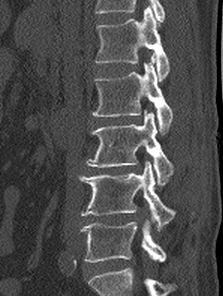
Lumbar CT, 7 sagittal slices.
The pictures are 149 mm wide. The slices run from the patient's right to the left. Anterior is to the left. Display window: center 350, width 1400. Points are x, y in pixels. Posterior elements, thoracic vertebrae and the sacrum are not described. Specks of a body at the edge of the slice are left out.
Image 1, 12 mm right of the midline: L1 body at (120, 41); L2 body at (119, 96); L3 body at (118, 145); L4 body at (116, 193); L5 body at (105, 241).
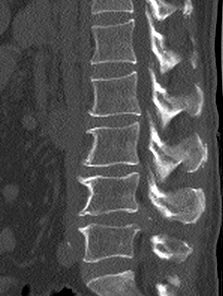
Image 2, 8 mm right of the midline: L1 body at (114, 44); L2 body at (114, 96); L3 body at (117, 144); L4 body at (110, 193); L5 body at (103, 241).
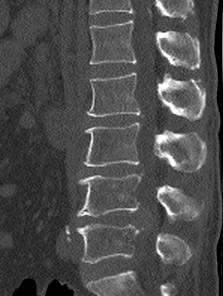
Image 3, 4 mm right of the midline: L1 body at (111, 43); L2 body at (111, 96); L3 body at (112, 144); L4 body at (106, 193); L5 body at (102, 241).
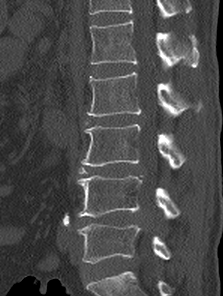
Image 4, near the midline: L1 body at (111, 43); L2 body at (111, 96); L3 body at (110, 144); L4 body at (105, 194); L5 body at (102, 241).
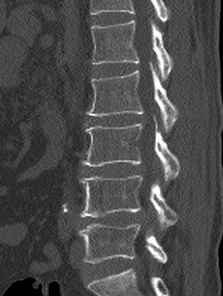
Image 5, 4 mm left of the midline: L1 body at (113, 43); L2 body at (115, 95); L3 body at (110, 144); L4 body at (108, 194); L5 body at (103, 241).
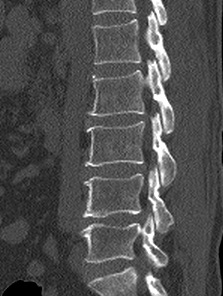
Image 6, 8 mm left of the midline: L1 body at (116, 43); L2 body at (117, 95); L3 body at (110, 144); L4 body at (107, 196); L5 body at (106, 242).
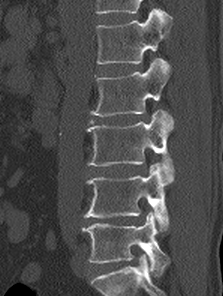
Image 7, 12 mm left of the midline: L1 body at (124, 43); L2 body at (121, 95); L3 body at (114, 144); L4 body at (113, 196); L5 body at (110, 242).
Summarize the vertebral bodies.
The cancellous bone measures about 120 HU at L1, 120 HU at L2, 110 HU at L3, 100 HU at L4 and 110 HU at L5. The angle from the top of L1 to the bottom of L5 measures less than 10°. Heights of L3 within the cortex: about 25 mm anterior, 22 mm central, 24 mm posterior. Heights of L1 within the cortex: about 24 mm anterior, 23 mm central, 25 mm posterior.